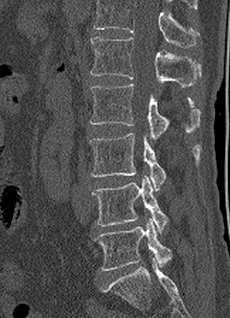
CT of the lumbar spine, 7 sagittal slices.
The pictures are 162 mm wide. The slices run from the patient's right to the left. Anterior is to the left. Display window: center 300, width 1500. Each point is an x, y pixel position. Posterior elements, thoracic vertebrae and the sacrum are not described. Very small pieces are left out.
Image 1, 12 mm right of the midline: L1 body at (113, 56); L2 body at (112, 105); L3 body at (112, 156); L4 body at (116, 205); L5 body at (120, 248).
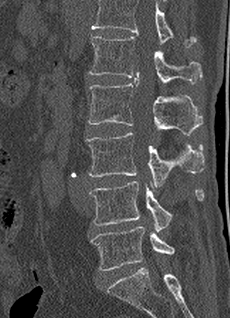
Image 2, 8 mm right of the midline: L1 body at (113, 57); L2 body at (111, 104); L3 body at (111, 155); L4 body at (116, 204); L5 body at (116, 249).
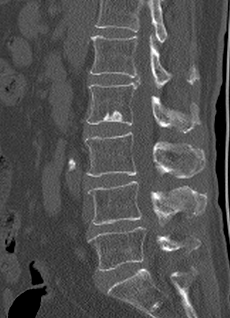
Image 3, 4 mm right of the midline: L1 body at (112, 55); L2 body at (113, 101); L3 body at (108, 154); L4 body at (113, 203); L5 body at (120, 247).
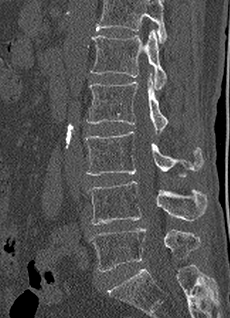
Image 4, near the midline: L1 body at (114, 55); L2 body at (108, 100); L3 body at (112, 154); L4 body at (118, 202); L5 body at (113, 249).
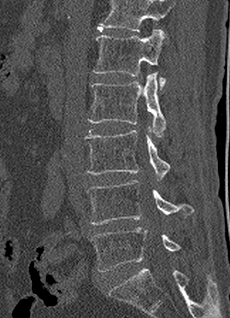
Image 5, 4 mm left of the midline: L1 body at (118, 54); L2 body at (118, 103); L3 body at (108, 153); L4 body at (110, 202); L5 body at (124, 246).
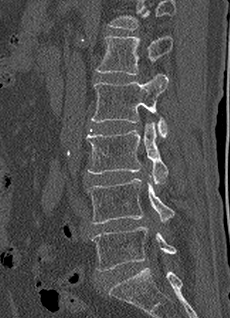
Image 6, 8 mm left of the midline: L1 body at (121, 59); L2 body at (115, 102); L3 body at (113, 152); L4 body at (118, 201); L5 body at (119, 247).
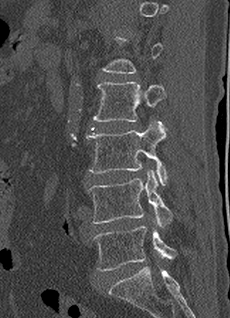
Image 7, 12 mm left of the midline: L1 body at (118, 66); L2 body at (119, 101); L3 body at (114, 152); L4 body at (111, 202); L5 body at (123, 246).
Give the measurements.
Summary: Trabecular attenuation: 50 HU at L1, 50 HU at L2, 50 HU at L3, 40 HU at L4 and 50 HU at L5. The angle between the upper endplate of L1 and the lower endplate of L5 is about 25°. Heights of L2 within the cortex: about 26 mm anterior, 19 mm central, 26 mm posterior. Inside its endplates, L1 is about 25 mm high at the front, 23 mm centrally and 26 mm at the back.